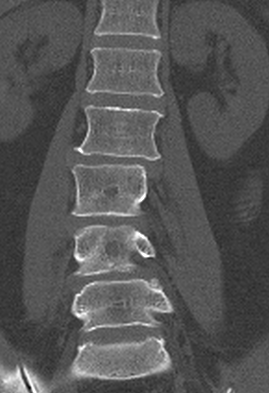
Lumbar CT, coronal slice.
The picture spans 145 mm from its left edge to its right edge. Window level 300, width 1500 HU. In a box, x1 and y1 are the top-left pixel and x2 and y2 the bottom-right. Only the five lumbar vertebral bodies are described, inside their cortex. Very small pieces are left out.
The slice cuts through L1, L2, L3, L4 and L5. Trabecular attenuation: 140 HU at L1, 150 HU at L2, 170 HU at L3 and 170 HU at L5.
Position of the L1 vertebral body: box x1=88 y1=49 x2=161 y2=94.
The L2 vertebral body is at box x1=82 y1=108 x2=158 y2=159.
L3 vertebral body: box x1=75 y1=166 x2=144 y2=215.
L4 vertebral body, in 3 parts: box x1=77 y1=228 x2=104 y2=259; box x1=86 y1=258 x2=107 y2=272; box x1=135 y1=238 x2=145 y2=249.
The L5 vertebral body is at box x1=77 y1=281 x2=163 y2=328.